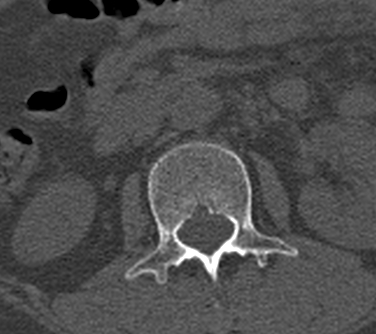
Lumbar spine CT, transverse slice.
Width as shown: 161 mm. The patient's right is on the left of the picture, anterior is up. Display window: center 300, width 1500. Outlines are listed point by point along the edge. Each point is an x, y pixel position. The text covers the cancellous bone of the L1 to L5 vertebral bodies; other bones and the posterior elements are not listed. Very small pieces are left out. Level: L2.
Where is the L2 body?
Outline 188,144 207,144 237,158 249,184 249,211 243,221 203,203 174,230 160,225 151,200 151,174 163,158.
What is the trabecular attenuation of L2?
Trabecular attenuation at L2 is about 140 HU.